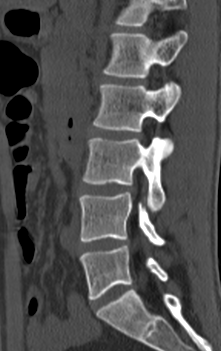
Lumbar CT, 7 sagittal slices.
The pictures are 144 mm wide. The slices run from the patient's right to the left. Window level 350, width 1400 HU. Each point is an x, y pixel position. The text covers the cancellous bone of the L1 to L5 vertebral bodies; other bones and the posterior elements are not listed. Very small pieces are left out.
Image 1, 12 mm right of the midline: L1 vertebral body at (128, 61); L2 vertebral body at (123, 107); L3 vertebral body at (109, 161); L4 vertebral body at (101, 217); L5 vertebral body at (102, 268).
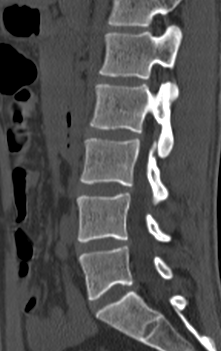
Image 2, 8 mm right of the midline: L1 vertebral body at (126, 55); L2 vertebral body at (118, 107); L3 vertebral body at (105, 161); L4 vertebral body at (98, 217); L5 vertebral body at (101, 268).
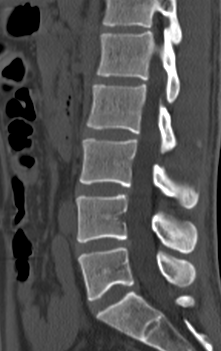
Image 3, 4 mm right of the midline: L1 vertebral body at (122, 55); L2 vertebral body at (115, 107); L3 vertebral body at (103, 161); L4 vertebral body at (96, 216); L5 vertebral body at (100, 268).
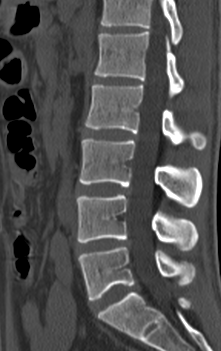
Image 4, near the midline: L1 vertebral body at (119, 55); L2 vertebral body at (111, 108); L3 vertebral body at (101, 161); L4 vertebral body at (96, 216); L5 vertebral body at (100, 268).
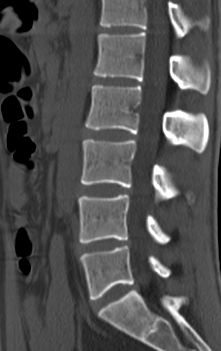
Image 5, 4 mm left of the midline: L1 vertebral body at (118, 54); L2 vertebral body at (110, 104); L3 vertebral body at (103, 161); L4 vertebral body at (99, 217); L5 vertebral body at (102, 268).
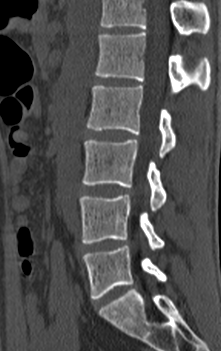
Image 6, 8 mm left of the midline: L1 vertebral body at (119, 55); L2 vertebral body at (115, 107); L3 vertebral body at (104, 161); L4 vertebral body at (101, 217); L5 vertebral body at (105, 268).
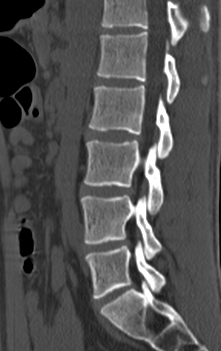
Image 7, 12 mm left of the midline: L1 vertebral body at (122, 55); L2 vertebral body at (116, 108); L3 vertebral body at (108, 162); L4 vertebral body at (103, 217); L5 vertebral body at (110, 268).
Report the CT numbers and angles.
Summary: Trabecular attenuation: 220 HU at L1, 220 HU at L2, 220 HU at L3, 230 HU at L4 and 230 HU at L5. The angle between the upper endplate of L1 and the lower endplate of L5 is about 35°. Heights of L4 within the cortex: about 26 mm anterior, 23 mm central, 23 mm posterior. Inside its endplates, L5 is about 30 mm high at the front, 17 mm centrally and 20 mm at the back.